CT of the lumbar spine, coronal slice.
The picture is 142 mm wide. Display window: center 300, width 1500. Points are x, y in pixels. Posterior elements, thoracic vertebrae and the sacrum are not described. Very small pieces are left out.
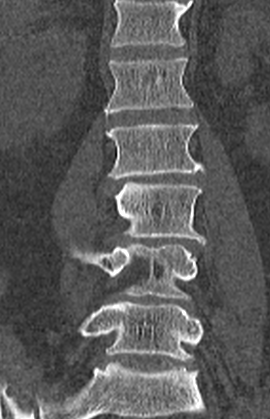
The L1 body is at (139, 84).
Position of the L2 body: (146, 149).
Position of the L3 body: (177, 201).
The L4 body appears in 2 pieces: (165, 289); (175, 258).
Position of the L5 body: (158, 329).
Findings: Lumbar vertebral bodies on this slice: L1, L2, L3, L4 and L5. Trabecular attenuation: 200 HU at L1, 200 HU at L2, 200 HU at L3 and 170 HU at L5.